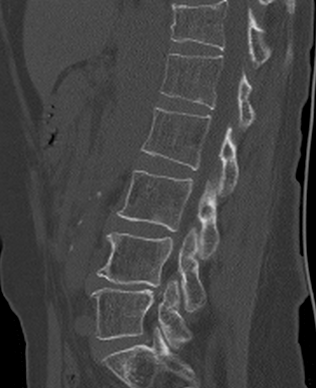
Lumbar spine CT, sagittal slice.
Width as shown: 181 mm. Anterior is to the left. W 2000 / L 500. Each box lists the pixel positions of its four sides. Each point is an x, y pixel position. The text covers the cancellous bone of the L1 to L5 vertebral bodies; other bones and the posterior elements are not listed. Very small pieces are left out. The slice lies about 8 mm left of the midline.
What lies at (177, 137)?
The L2 body.
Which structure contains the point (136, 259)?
The L4 body.
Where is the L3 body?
Box left=123, top=172, right=190, bottom=227.
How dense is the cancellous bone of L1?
Mean attenuation inside L1: about 70 HU.